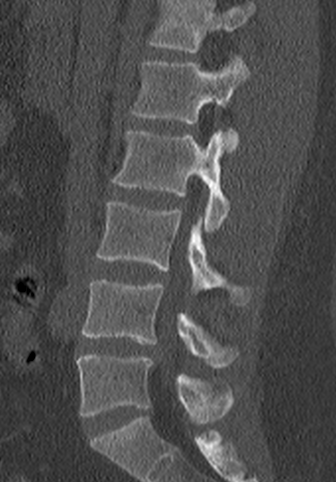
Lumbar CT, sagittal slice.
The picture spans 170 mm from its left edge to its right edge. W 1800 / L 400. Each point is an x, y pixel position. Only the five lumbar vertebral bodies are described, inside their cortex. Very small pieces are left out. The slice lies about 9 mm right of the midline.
Findings: The slice shows the L1, L2, L3, L4 and L5 vertebral bodies.
The body of L1 is at (171, 89).
Position of the body of L2: (153, 161).
Body of L3: (132, 232).
Position of the body of L4: (115, 309).
The body of L5 is at (106, 381).